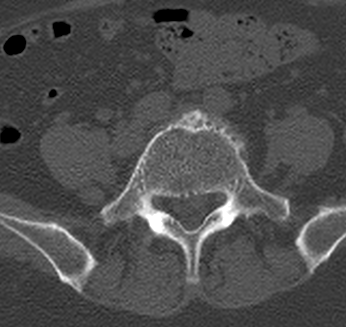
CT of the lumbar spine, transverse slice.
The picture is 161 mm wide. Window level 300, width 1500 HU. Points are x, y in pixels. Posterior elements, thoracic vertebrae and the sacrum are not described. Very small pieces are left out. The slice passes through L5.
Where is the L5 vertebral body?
(180, 160).
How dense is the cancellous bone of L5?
The cancellous bone of L5 measures about 110 HU.